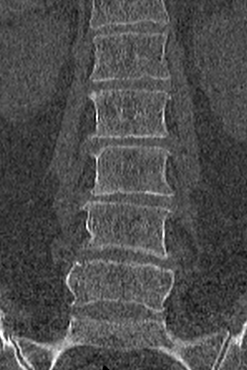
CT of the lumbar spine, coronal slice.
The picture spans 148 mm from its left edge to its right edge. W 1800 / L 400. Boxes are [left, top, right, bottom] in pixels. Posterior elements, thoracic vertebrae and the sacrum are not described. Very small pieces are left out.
Position of the body of L1: box [93, 33, 168, 81].
Body of L2: box [93, 89, 168, 136].
The body of L3 is at box [93, 149, 171, 196].
The body of L4 is at box [84, 203, 168, 256].
Position of the body of L5: box [73, 261, 172, 309].
The slice cuts through L1, L2, L3, L4 and L5. Trabecular attenuation: 100 HU at L1, 120 HU at L2, 120 HU at L3, 100 HU at L4 and 130 HU at L5.